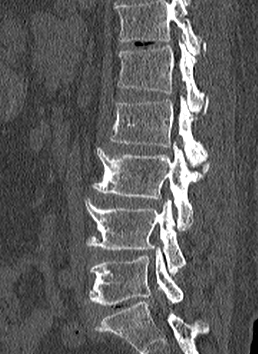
Lumbar spine CT, 7 sagittal slices.
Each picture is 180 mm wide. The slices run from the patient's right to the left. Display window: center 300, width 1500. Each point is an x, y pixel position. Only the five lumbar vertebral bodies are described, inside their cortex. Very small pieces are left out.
Image 1, 12 mm right of the midline: L1 body at (149, 69); L2 body at (148, 124); L3 body at (142, 176); L4 body at (122, 228); L5 body at (125, 279).
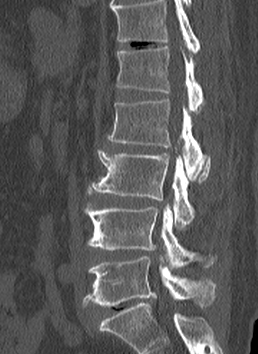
Image 2, 8 mm right of the midline: L1 body at (146, 70); L2 body at (144, 123); L3 body at (143, 176); L4 body at (118, 228); L5 body at (129, 280).
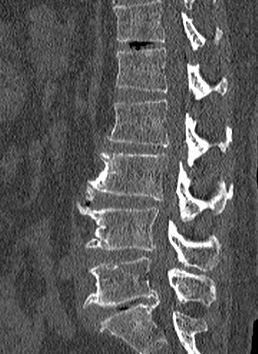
Image 3, 4 mm right of the midline: L1 body at (142, 70); L2 body at (138, 123); L3 body at (127, 175); L4 body at (123, 228); L5 body at (129, 279).
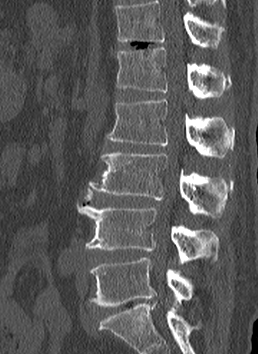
Image 4, near the midline: L1 body at (139, 70); L2 body at (137, 123); L3 body at (135, 175); L4 body at (118, 228); L5 body at (117, 282).
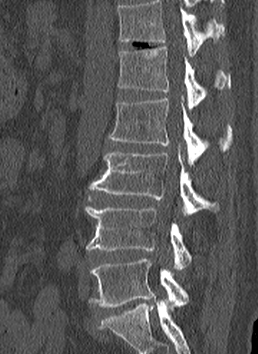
Image 5, 4 mm left of the midline: L1 body at (144, 70); L2 body at (143, 122); L3 body at (129, 174); L4 body at (119, 228); L5 body at (120, 283).
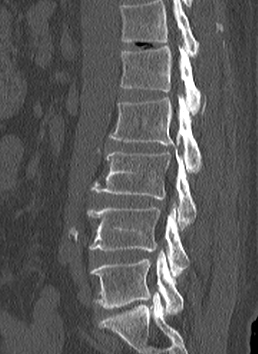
Image 6, 8 mm left of the midline: L1 body at (149, 70); L2 body at (138, 122); L3 body at (131, 173); L4 body at (121, 228); L5 body at (121, 283).
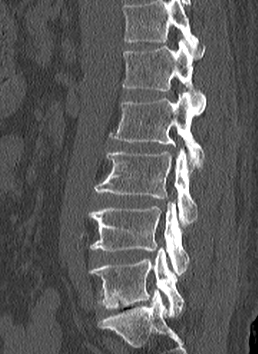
Image 7, 12 mm left of the midline: L1 body at (151, 70); L2 body at (150, 121); L3 body at (134, 173); L4 body at (120, 229); L5 body at (121, 282).
The cancellous bone measures about 140 HU at L1, 130 HU at L2, 140 HU at L3, 150 HU at L4 and 160 HU at L5. The angle from the top of L1 to the bottom of L5 measures less than 10°. Inside its endplates, L3 is about 27 mm high at the front, 27 mm centrally and 29 mm at the back. Heights of L4 within the cortex: about 27 mm anterior, 27 mm central, 28 mm posterior.